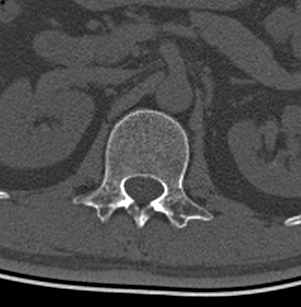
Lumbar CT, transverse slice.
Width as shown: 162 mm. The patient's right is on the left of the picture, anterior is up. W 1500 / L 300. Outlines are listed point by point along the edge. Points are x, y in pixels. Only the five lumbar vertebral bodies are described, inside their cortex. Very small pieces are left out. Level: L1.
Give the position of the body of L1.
Outline 137,113 161,114 183,131 187,161 179,185 167,187 150,174 133,174 118,183 107,181 111,137 126,118.
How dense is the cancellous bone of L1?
Mean attenuation inside L1: about 130 HU.